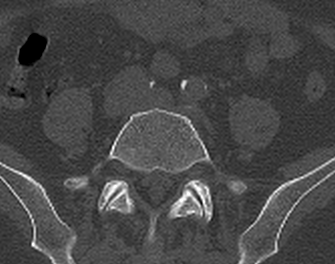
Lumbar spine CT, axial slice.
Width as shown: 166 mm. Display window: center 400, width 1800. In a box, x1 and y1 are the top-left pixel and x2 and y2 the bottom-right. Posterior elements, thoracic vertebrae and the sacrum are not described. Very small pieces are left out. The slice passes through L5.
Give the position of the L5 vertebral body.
Box x1=112 y1=111 x2=206 y2=170.
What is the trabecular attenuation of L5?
Trabecular attenuation at L5 is about 140 HU.